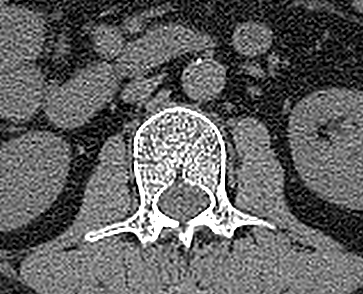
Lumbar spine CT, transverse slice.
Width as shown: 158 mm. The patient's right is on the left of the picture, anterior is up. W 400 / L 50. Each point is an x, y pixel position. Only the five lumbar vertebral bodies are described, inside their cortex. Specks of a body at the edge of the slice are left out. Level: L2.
The L2 vertebral body is shown. Cross-sectional area of the cancellous bone of L2: about 10.7 cm². Mean attenuation inside L2: about 120 HU.
Body of L2: (176, 140).